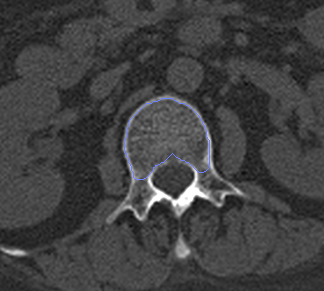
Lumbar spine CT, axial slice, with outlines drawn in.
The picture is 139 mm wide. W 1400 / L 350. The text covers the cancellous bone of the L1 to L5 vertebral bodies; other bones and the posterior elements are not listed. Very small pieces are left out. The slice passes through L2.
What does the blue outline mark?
The L2 vertebral body. The cancellous bone of L2 measures about 140 HU.